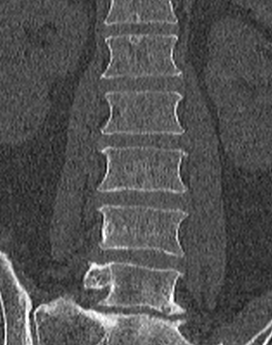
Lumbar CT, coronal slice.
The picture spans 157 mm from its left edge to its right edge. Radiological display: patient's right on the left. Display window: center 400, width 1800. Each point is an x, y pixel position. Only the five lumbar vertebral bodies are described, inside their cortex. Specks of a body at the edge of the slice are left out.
Position of the body of L1: (150, 55).
Position of the body of L2: (151, 112).
The body of L3 is at (143, 168).
The body of L4 is at (125, 225).
Position of the body of L5: (134, 286).
The slice shows the L1, L2, L3, L4 and L5 vertebral bodies. The cancellous bone measures about 150 HU at L1, 150 HU at L2, 160 HU at L3, 200 HU at L4 and 190 HU at L5.